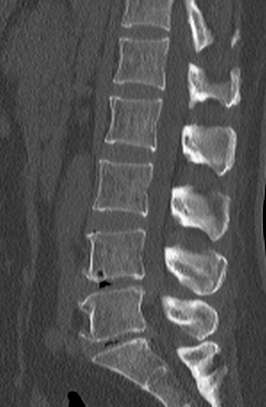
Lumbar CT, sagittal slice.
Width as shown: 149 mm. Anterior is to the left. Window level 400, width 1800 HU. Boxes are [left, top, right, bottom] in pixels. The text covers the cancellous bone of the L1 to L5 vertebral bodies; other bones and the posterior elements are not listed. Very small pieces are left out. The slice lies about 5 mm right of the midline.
The slice cuts through L1, L2, L3, L4 and L5. The cancellous bone measures about 180 HU at L1, 190 HU at L2, 140 HU at L3, 180 HU at L4 and 190 HU at L5. Lordosis from the top of L1 to the bottom of L5 measures about 15°.
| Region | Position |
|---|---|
| L1 vertebral body | box [115, 39, 167, 88] |
| L2 vertebral body | box [106, 97, 160, 148] |
| L3 vertebral body | box [94, 160, 151, 213] |
| L4 vertebral body | box [89, 229, 143, 279] |
| L5 vertebral body | box [82, 287, 144, 341] |